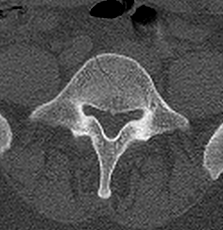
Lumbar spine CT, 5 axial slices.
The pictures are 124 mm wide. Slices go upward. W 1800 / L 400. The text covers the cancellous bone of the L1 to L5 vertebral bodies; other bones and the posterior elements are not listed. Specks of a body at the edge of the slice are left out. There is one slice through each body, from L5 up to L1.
Image 1, axial: L5, about 280 HU.
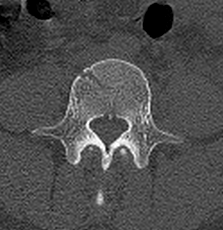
Image 2, axial: L4, about 240 HU.
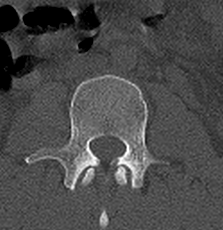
Image 3, axial: L3, about 220 HU.
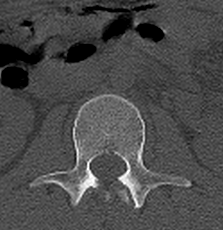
Image 4, axial: L2, about 240 HU.
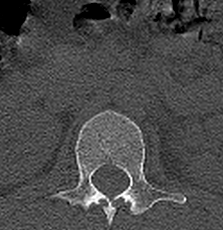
Image 5, axial: L1, about 250 HU.
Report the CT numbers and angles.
Trabecular attenuation: 240 HU at L1, 250 HU at L2, 250 HU at L3, 250 HU at L4 and 260 HU at L5.